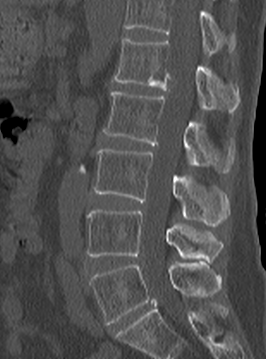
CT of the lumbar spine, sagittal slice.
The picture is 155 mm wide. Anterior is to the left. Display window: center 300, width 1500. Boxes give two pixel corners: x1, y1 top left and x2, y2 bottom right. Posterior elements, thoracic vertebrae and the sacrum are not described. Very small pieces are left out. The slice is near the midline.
Body of L1: box x1=117 y1=41 x2=167 y2=84.
Body of L2: box x1=106 y1=94 x2=162 y2=143.
The body of L3 is at box x1=96 y1=151 x2=151 y2=199.
The body of L4 is at box x1=89 y1=211 x2=141 y2=255.
Position of the body of L5: box x1=92 y1=266 x2=146 y2=322.
Lumbar vertebral bodies on this slice: L1, L2, L3, L4 and L5. The cancellous bone measures about 100 HU at L1, 50 HU at L2, 40 HU at L3, 50 HU at L4 and 80 HU at L5. The angle between the upper endplate of L1 and the lower endplate of L5 is about 30°.